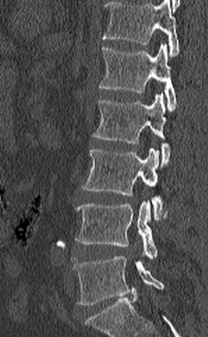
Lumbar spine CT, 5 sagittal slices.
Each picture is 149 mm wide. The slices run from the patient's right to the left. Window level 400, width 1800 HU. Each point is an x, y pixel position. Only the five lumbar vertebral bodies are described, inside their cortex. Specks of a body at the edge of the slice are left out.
Image 1, 12 mm right of the midline: L1 body at (129, 71); L2 body at (120, 121); L3 body at (112, 172); L4 body at (107, 225); L5 body at (101, 279).
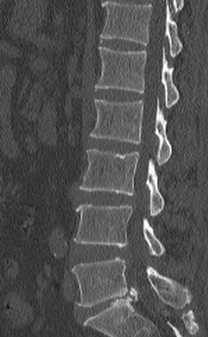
Image 2, 6 mm right of the midline: L1 body at (123, 70); L2 body at (116, 120); L3 body at (109, 172); L4 body at (99, 225); L5 body at (98, 280).
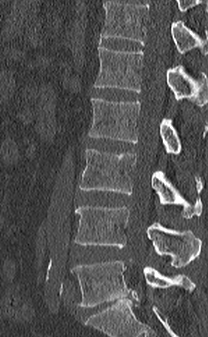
Image 3, near the midline: L1 body at (118, 67); L2 body at (117, 120); L3 body at (108, 172); L4 body at (106, 226); L5 body at (100, 281).
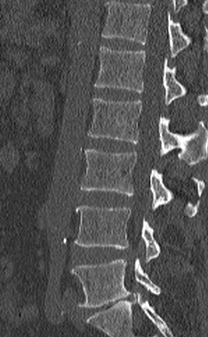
Image 4, 6 mm left of the midline: L1 body at (120, 68); L2 body at (112, 119); L3 body at (105, 172); L4 body at (100, 226); L5 body at (102, 283).
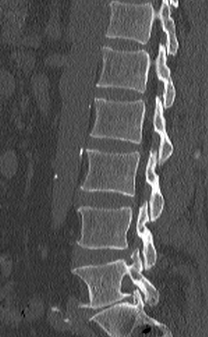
Image 5, 12 mm left of the midline: L1 body at (127, 69); L2 body at (119, 120); L3 body at (107, 172); L4 body at (102, 227); L5 body at (104, 280).
The cancellous bone measures about 180 HU at L1, 160 HU at L2, 160 HU at L3, 160 HU at L4 and 190 HU at L5. Lordosis from the top of L1 to the bottom of L5 measures about 20°. Inside its endplates, L2 is about 27 mm high at the front, 25 mm centrally and 28 mm at the back. Heights of L1 within the cortex: about 28 mm anterior, 25 mm central, 28 mm posterior.